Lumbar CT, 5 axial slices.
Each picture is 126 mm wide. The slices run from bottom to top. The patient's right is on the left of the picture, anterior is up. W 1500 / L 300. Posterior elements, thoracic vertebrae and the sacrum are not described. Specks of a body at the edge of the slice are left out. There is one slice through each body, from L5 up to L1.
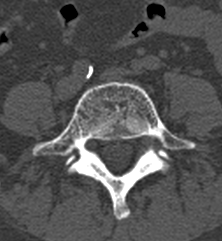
Image 1, axial: L5, about 180 HU.
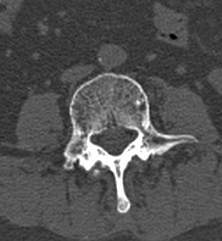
Image 2, axial: L4, about 160 HU.
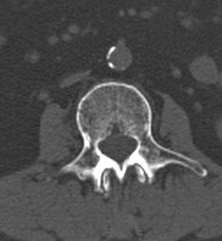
Image 3, axial: L3, about 160 HU.
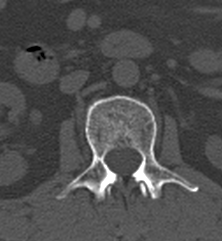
Image 4, axial: L2, about 180 HU.
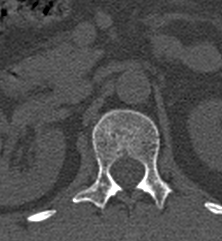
Image 5, axial: L1, about 200 HU.
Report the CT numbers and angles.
The cancellous bone measures about 160 HU at L1, 150 HU at L2, 140 HU at L3, 140 HU at L4 and 150 HU at L5.